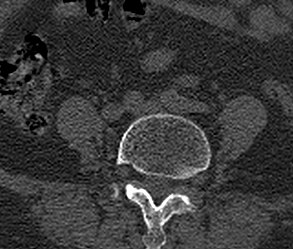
Lumbar CT, axial slice.
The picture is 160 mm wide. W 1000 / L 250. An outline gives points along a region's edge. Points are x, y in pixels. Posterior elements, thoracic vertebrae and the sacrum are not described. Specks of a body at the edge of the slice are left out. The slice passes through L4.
The L4 vertebral body is shown. Cross-sectional area of the cancellous bone of L4: about 12.2 cm². Trabecular attenuation at L4 is about 40 HU.
The body of L4 is at outline 153,116 175,116 193,124 208,146 208,164 190,175 168,175 121,161 124,137 133,124.